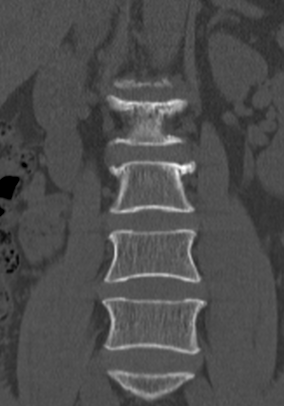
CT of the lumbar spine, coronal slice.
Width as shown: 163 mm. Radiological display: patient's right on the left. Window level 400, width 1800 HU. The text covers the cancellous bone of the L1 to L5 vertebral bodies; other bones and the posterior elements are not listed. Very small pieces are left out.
- Lumbar vertebral bodies on this slice: L2, L3, L4 and L5.
- The cancellous bone measures about 130 HU at L3, 130 HU at L4 and 130 HU at L5.